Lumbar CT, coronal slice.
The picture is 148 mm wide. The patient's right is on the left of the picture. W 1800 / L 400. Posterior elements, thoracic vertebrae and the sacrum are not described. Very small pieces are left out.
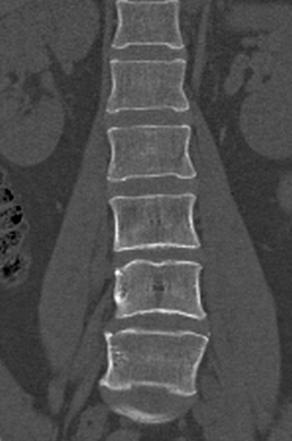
Findings: The slice shows the L1, L2, L3, L4 and L5 vertebral bodies. Trabecular attenuation: 170 HU at L1, 160 HU at L2, 160 HU at L3, 210 HU at L4 and 170 HU at L5.